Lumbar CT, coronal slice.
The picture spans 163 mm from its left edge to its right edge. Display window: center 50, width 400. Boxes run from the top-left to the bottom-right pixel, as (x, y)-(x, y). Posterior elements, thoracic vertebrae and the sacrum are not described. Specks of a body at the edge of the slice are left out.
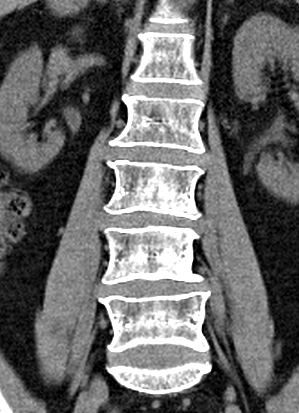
The slice shows the L1, L2, L3, L4 and L5 vertebral bodies.
Position of the L1 vertebral body: box (137, 34)-(197, 83).
Position of the L2 vertebral body: box (119, 98)-(201, 151).
L3 vertebral body: box (109, 162)-(199, 218).
The L4 vertebral body is at box (106, 230)-(193, 283).
L5 vertebral body: box (106, 294)-(206, 350).